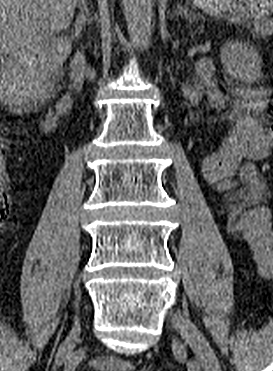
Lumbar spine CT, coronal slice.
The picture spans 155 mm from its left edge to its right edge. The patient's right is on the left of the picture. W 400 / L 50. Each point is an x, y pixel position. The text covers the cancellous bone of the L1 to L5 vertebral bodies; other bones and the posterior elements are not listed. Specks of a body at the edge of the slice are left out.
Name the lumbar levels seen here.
L1, L2, L3, L4 and L5.
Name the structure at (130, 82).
The L1 body.
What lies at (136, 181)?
The L3 body.
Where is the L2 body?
(129, 124).